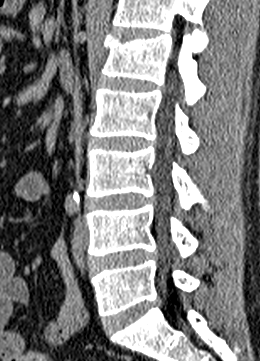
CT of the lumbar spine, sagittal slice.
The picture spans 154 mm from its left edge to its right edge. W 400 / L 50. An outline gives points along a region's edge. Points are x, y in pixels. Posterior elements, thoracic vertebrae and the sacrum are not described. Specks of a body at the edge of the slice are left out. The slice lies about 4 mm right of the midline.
Findings: Lumbar vertebral bodies on this slice: L1, L2, L3, L4 and L5. Trabecular attenuation: 200 HU at L1, 170 HU at L2, 170 HU at L3, 190 HU at L4 and 180 HU at L5. Lordosis from the top of L1 to the bottom of L5 measures about 20°.
Position of the body of L1: outline 161,37 168,37 168,49 160,82 106,74 112,54 108,40 121,46.
The body of L2 is at outline 99,91 133,96 158,93 152,115 153,135 95,135.
Body of L3: outline 94,150 124,154 152,150 147,172 151,192 131,190 90,196.
Position of the body of L4: outline 146,209 150,209 150,221 146,230 152,242 151,247 131,246 97,254 91,252 92,228 89,218 92,214 130,214.
The body of L5 is at outline 147,264 152,265 154,296 143,298 104,315 99,302 96,278 117,269 138,268.